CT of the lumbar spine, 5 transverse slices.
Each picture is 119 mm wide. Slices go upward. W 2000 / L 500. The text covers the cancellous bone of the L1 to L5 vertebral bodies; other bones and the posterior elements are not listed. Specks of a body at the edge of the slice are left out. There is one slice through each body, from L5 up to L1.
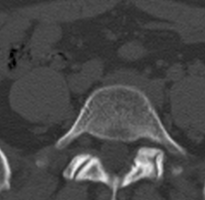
Image 1, axial: L5, about 200 HU.
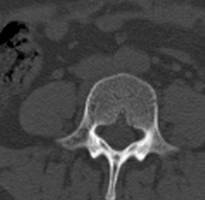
Image 2, axial: L4, about 160 HU.
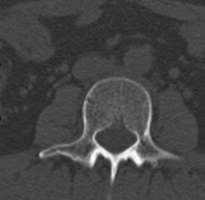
Image 3, axial: L3, about 160 HU.
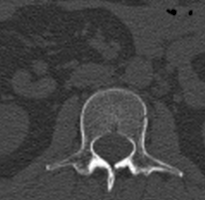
Image 4, axial: L2, about 170 HU.
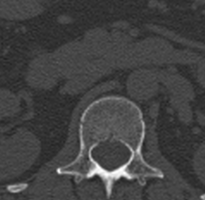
Image 5, axial: L1, about 170 HU.
- The cancellous bone measures about 150 HU at L1, 150 HU at L2, 150 HU at L3, 140 HU at L4 and 170 HU at L5.